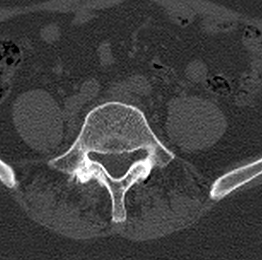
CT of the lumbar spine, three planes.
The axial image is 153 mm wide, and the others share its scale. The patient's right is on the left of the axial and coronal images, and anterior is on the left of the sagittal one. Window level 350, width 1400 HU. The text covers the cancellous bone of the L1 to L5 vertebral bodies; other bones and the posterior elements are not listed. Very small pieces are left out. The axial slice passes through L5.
Image 1, axial: L5, about 170 HU.
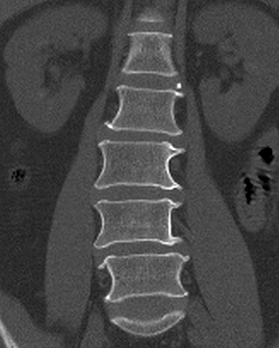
Image 2, coronal: L1, L2, L3, L4 and L5.
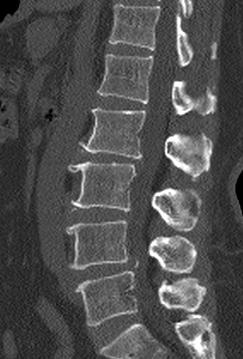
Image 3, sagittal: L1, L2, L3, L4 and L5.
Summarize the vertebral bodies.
- Trabecular attenuation: 150 HU at L1, 140 HU at L2, 140 HU at L3, 130 HU at L4 and 150 HU at L5.
- The angle between the upper endplate of L1 and the lower endplate of L5 is about 25°.
- Inside its endplates, L1 is about 23 mm high at the front, 22 mm centrally and 24 mm at the back.
- Inside its endplates, L3 is about 25 mm high at the front, 23 mm centrally and 25 mm at the back.